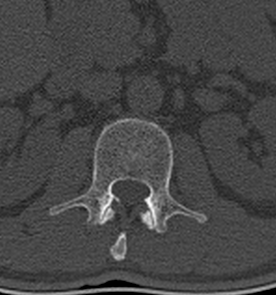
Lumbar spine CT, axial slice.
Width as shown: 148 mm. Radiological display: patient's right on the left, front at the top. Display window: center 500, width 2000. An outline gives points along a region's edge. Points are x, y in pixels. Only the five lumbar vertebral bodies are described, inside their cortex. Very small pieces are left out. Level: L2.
L2 vertebral body: outline 128,120 152,124 167,137 171,165 162,192 133,177 118,178 107,188 96,183 96,151 104,132.
Findings: The slice cuts through the L2 vertebral body. It measures about 40 mm across and 39 mm from front to back on this slice.